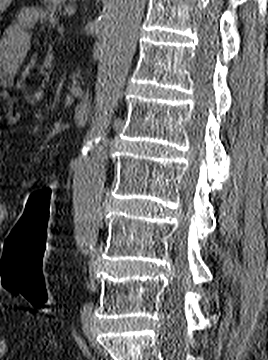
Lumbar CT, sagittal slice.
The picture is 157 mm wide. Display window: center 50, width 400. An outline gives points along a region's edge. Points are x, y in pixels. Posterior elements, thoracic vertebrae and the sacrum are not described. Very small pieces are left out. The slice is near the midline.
- The slice cuts through L1, L2, L3, L4 and L5.
- The cancellous bone measures about 80 HU at L1, 60 HU at L2, 50 HU at L3, 60 HU at L4 and 20 HU at L5.
The L1 body is at outline 143,41 168,46 192,46 190,61 184,69 190,81 190,90 152,82 135,82 143,58.
L2 body: outline 129,96 171,104 190,102 189,115 180,123 185,147 182,149 170,142 124,137 131,113.
Position of the L3 body: outline 121,153 150,157 162,162 183,161 182,174 175,183 175,205 156,197 117,197.
The L4 body is at outline 113,212 140,219 173,219 164,260 107,259.
L5 body: outline 100,274 112,280 162,277 164,285 156,296 156,314 100,315 104,295.